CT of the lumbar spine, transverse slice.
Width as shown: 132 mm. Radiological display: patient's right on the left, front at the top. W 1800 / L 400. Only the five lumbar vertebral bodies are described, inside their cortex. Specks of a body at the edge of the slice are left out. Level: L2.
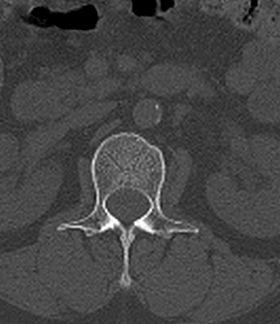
The L2 vertebral body is shown. Here it is about 32 mm across and 31 mm from front to back. Mean attenuation inside L2: about 170 HU.